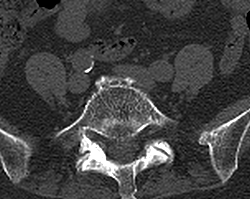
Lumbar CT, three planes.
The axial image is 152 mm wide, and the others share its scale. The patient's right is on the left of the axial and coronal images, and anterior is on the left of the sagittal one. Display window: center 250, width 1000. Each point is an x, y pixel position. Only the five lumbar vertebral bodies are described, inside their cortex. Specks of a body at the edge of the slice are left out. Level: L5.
Image 1, axial: L5 vertebral body at (115, 111).
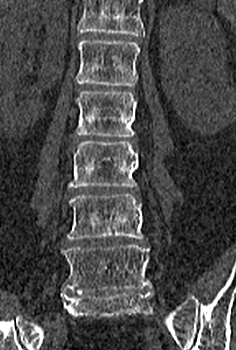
Image 2, coronal: L1 vertebral body at (124, 53); L2 vertebral body at (91, 103); L3 vertebral body at (88, 173); L4 vertebral body at (125, 218); L5 vertebral body at (92, 269).
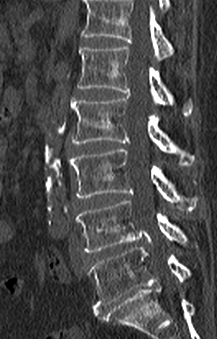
Image 3, sagittal: L1 vertebral body at (100, 67); L2 vertebral body at (94, 124); L3 vertebral body at (95, 174); L4 vertebral body at (101, 225); L5 vertebral body at (120, 276).
- The cancellous bone measures about 110 HU at L1, 120 HU at L2, 100 HU at L3, 100 HU at L4 and 80 HU at L5.
- The angle between the upper endplate of L1 and the lower endplate of L5 is about 20°.
- Heights of L5 within the cortex: about 26 mm anterior, 24 mm central, 26 mm posterior.
- Inside its endplates, L4 is about 26 mm high at the front, 21 mm centrally and 23 mm at the back.